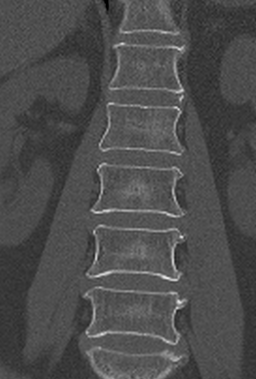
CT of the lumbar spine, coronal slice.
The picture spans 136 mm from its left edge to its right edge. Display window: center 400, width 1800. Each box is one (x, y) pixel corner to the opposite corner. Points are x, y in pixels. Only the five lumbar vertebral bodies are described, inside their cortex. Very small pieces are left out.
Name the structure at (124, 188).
The L3 vertebral body.
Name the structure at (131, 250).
The L4 vertebral body.
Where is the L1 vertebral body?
Box (112, 44) to (181, 92).
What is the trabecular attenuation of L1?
Mean attenuation inside L1: about 90 HU.